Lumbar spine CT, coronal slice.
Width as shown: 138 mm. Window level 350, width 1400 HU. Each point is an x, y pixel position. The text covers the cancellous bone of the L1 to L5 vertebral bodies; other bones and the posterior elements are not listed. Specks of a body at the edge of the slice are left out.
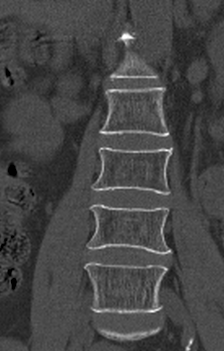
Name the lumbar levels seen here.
L1, L2, L3, L4 and L5.
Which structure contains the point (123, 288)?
The body of L5.
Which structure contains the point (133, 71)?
The body of L1.
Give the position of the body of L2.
(136, 111).
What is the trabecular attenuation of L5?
The cancellous bone of L5 measures about 70 HU.